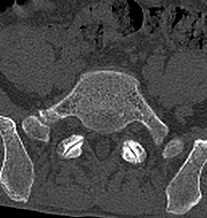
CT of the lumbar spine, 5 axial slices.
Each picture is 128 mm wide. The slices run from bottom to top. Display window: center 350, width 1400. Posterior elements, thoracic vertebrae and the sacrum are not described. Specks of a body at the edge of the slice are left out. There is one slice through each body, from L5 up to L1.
Image 1, axial: L5, about 180 HU.
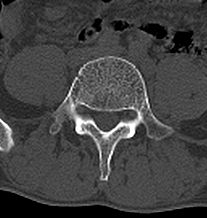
Image 2, axial: L4, about 150 HU.
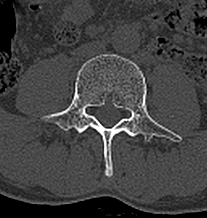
Image 3, axial: L3, about 130 HU.
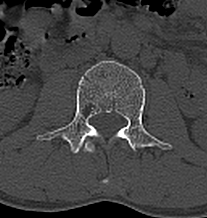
Image 4, axial: L2, about 130 HU.
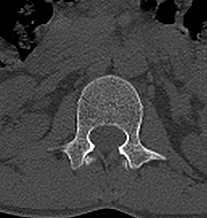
Image 5, axial: L1, about 140 HU.
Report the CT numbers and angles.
The cancellous bone measures about 150 HU at L1, 150 HU at L2, 150 HU at L3, 160 HU at L4 and 180 HU at L5.